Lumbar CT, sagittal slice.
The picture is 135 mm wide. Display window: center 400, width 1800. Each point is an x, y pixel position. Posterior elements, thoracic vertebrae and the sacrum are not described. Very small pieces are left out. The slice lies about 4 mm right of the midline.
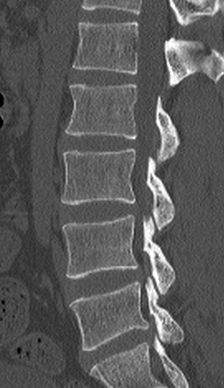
The slice shows the L1, L2, L3, L4 and L5 vertebral bodies. The cancellous bone measures about 190 HU at L1, 180 HU at L2, 180 HU at L3, 190 HU at L4 and 180 HU at L5. Heights of L5 within the cortex: about 30 mm anterior, 24 mm central, 26 mm posterior.
{"L1 body": "(104, 46)", "L2 body": "(99, 110)", "L3 body": "(89, 176)", "L4 body": "(92, 245)", "L5 body": "(102, 316)"}